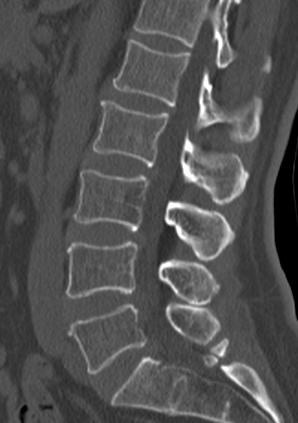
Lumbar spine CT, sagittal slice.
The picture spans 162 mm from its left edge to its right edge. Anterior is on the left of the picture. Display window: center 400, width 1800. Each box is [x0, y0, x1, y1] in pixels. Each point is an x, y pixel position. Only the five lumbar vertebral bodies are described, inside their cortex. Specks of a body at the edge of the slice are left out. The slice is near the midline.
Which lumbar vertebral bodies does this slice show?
L1, L2, L3, L4 and L5.
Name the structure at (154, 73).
The body of L1.
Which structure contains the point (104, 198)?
The body of L3.
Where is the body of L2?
Box [95, 102, 165, 162].
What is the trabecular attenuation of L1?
The cancellous bone of L1 measures about 120 HU.